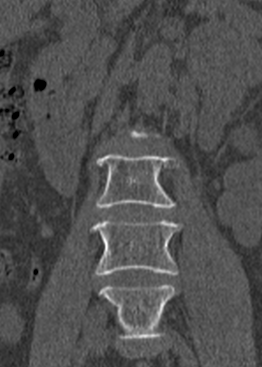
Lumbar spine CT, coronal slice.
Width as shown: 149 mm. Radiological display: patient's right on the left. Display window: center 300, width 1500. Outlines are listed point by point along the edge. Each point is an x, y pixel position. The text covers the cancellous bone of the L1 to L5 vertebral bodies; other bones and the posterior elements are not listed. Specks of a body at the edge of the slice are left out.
Lumbar vertebral bodies on this slice: L3, L4 and L5. The cancellous bone measures about 80 HU at L3, 100 HU at L4 and 120 HU at L5.
{"L3 body": "outline 110,156 128,160 170,160 170,164 163,164 157,170 155,182 171,205 126,201 100,206 111,179 111,168 104,163", "L4 body": "outline 107,223 181,225 166,240 167,254 178,271 169,273 134,264 97,273 107,252 107,241 99,227", "L5 body": "outline 114,287 120,289 170,287 173,290 160,306 155,322 150,329 151,335 129,336 132,331 121,320 118,307 108,296 102,294 106,289"}